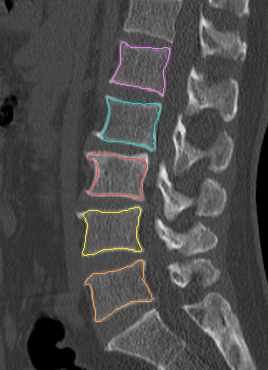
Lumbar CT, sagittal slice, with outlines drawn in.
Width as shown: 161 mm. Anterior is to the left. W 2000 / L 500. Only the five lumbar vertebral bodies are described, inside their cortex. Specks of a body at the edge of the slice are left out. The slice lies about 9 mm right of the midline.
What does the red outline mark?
The L3 vertebral body.
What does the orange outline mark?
The L5 vertebral body.
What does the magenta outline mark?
The L1 vertebral body. The cancellous bone of L1 measures about 200 HU.
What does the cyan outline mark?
The cancellous bone of the L2 vertebral body.
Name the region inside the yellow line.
The L4 vertebral body. Mean attenuation inside L4: about 230 HU.